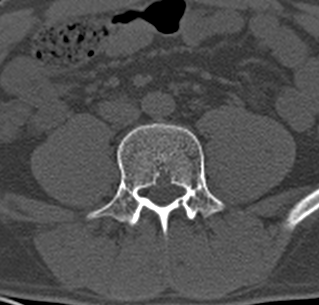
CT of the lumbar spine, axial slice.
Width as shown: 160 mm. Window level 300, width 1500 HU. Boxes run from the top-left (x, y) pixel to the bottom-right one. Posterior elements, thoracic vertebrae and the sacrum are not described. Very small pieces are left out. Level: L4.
{"body of L4": "box (119, 125) to (202, 191)"}
The slice cuts through the L4 vertebral body. The cancellous bone of L4 covers about 10.3 cm² here.